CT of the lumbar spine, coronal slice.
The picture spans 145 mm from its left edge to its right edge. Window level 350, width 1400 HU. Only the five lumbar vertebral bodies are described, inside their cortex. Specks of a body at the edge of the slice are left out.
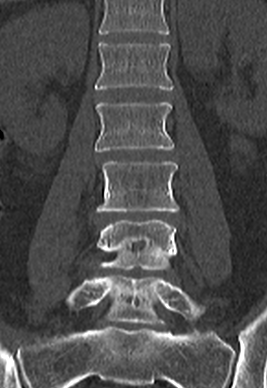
Lumbar vertebral bodies on this slice: L1, L2, L3, L4 and L5.